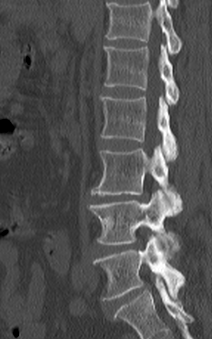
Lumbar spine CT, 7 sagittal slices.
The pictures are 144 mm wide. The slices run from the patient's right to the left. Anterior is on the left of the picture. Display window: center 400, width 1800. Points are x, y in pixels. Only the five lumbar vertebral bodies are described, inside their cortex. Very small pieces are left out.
Image 1, 12 mm right of the midline: L1 vertebral body at (126, 66); L2 vertebral body at (124, 117); L3 vertebral body at (124, 172); L4 vertebral body at (122, 217); L5 vertebral body at (123, 269).
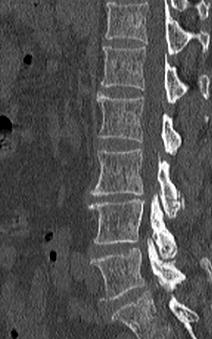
Image 2, 8 mm right of the midline: L1 vertebral body at (123, 66); L2 vertebral body at (121, 116); L3 vertebral body at (119, 169); L4 vertebral body at (117, 221); L5 vertebral body at (120, 272).
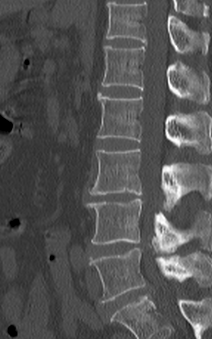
Image 3, 4 mm right of the midline: L1 vertebral body at (122, 68); L2 vertebral body at (118, 121); L3 vertebral body at (116, 169); L4 vertebral body at (115, 221); L5 vertebral body at (118, 273).
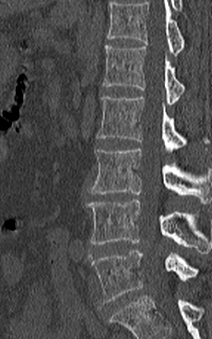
Image 4, near the midline: L1 vertebral body at (123, 67); L2 vertebral body at (121, 116); L3 vertebral body at (115, 168); L4 vertebral body at (112, 220); L5 vertebral body at (118, 274).
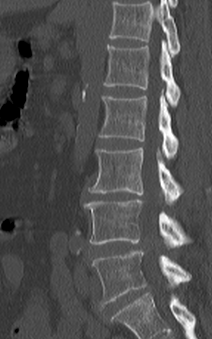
Image 5, 4 mm left of the midline: L1 vertebral body at (127, 66); L2 vertebral body at (125, 116); L3 vertebral body at (118, 171); L4 vertebral body at (111, 220); L5 vertebral body at (118, 274).
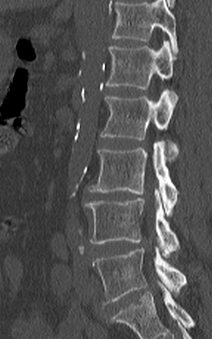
Image 6, 8 mm left of the midline: L1 vertebral body at (132, 67); L2 vertebral body at (129, 117); L3 vertebral body at (120, 170); L4 vertebral body at (113, 221); L5 vertebral body at (121, 274).
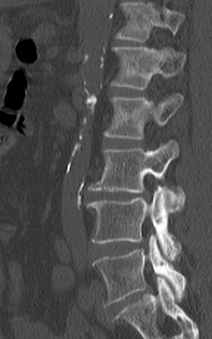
Image 7, 12 mm left of the midline: L1 vertebral body at (138, 79); L2 vertebral body at (127, 126); L3 vertebral body at (125, 168); L4 vertebral body at (116, 221); L5 vertebral body at (124, 274).
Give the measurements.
Summary: Trabecular attenuation: 160 HU at L1, 160 HU at L2, 150 HU at L3, 140 HU at L4 and 160 HU at L5. Lordosis from the top of L1 to the bottom of L5 measures about 25°. Inside its endplates, L4 is about 28 mm high at the front, 23 mm centrally and 27 mm at the back. Heights of L5 within the cortex: about 29 mm anterior, 22 mm central, 22 mm posterior.